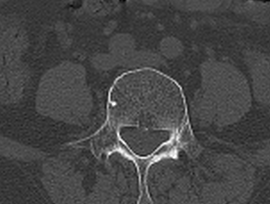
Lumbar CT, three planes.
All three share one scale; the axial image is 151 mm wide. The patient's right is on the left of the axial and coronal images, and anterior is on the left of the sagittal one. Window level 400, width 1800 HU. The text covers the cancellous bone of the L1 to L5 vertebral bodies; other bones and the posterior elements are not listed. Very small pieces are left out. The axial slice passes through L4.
Image 1, axial: L4, about 60 HU.
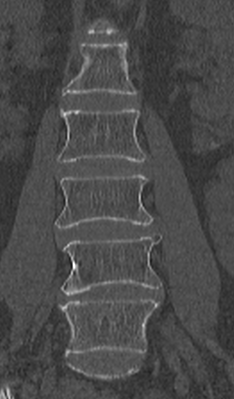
Image 2, coronal: L1, L2, L3, L4 and L5.
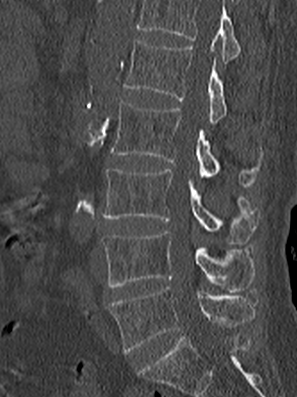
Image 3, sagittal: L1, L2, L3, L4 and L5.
Summary: The cancellous bone measures about 60 HU at L1, 50 HU at L2, 50 HU at L3, 50 HU at L4 and 70 HU at L5. Lordosis from the top of L1 to the bottom of L5 measures about 25°. Inside its endplates, L2 is about 29 mm high at the front, 24 mm centrally and 27 mm at the back. Heights of L5 within the cortex: about 27 mm anterior, 22 mm central, 24 mm posterior.